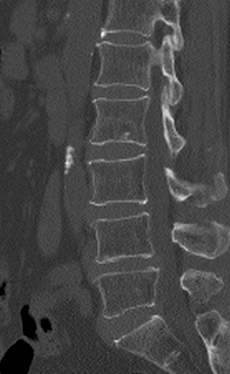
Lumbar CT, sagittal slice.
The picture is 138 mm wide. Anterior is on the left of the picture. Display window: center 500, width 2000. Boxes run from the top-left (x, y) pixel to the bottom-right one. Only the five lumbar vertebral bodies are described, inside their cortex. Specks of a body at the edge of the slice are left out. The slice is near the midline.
{"L1 vertebral body": "box (97, 43) to (151, 89)", "L2 vertebral body": "box (93, 99) to (147, 144)", "L3 vertebral body": "box (91, 157) to (145, 204)", "L4 vertebral body": "box (93, 214) to (151, 262)", "L5 vertebral body": "box (96, 269) to (156, 317)"}
Lumbar vertebral bodies on this slice: L1, L2, L3, L4 and L5. Trabecular attenuation: 50 HU at L1, 60 HU at L2, 50 HU at L3, 30 HU at L4 and 40 HU at L5. The angle between the upper endplate of L1 and the lower endplate of L5 is about 25°. Heights of L4 within the cortex: about 26 mm anterior, 22 mm central, 25 mm posterior.